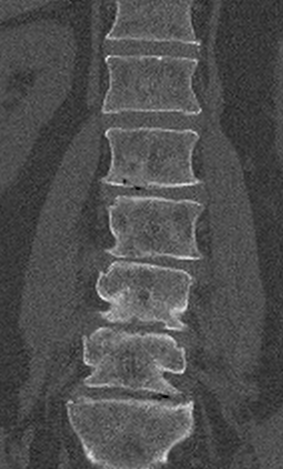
CT of the lumbar spine, coronal slice.
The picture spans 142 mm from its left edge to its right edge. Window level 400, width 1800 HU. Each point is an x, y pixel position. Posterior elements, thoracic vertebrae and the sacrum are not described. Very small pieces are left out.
{"body of L1": "(147, 83)", "body of L2": "(144, 156)", "body of L3": "(128, 217)", "body of L4": "(168, 287)", "body of L5": "(131, 362)"}
Lumbar vertebral bodies on this slice: L1, L2, L3, L4 and L5. Trabecular attenuation: 110 HU at L1, 140 HU at L2, 130 HU at L3, 160 HU at L4 and 160 HU at L5.